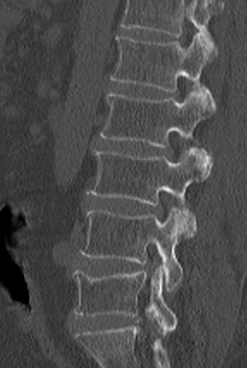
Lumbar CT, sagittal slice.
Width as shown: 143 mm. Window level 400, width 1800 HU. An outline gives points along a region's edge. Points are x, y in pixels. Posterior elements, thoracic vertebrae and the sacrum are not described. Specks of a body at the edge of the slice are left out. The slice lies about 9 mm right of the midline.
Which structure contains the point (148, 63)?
The body of L1.
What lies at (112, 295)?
The body of L5.
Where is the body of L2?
Outline 111,96 154,103 173,100 177,118 167,133 167,144 106,139 103,134 114,109.
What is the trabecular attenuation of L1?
The cancellous bone of L1 measures about 50 HU.